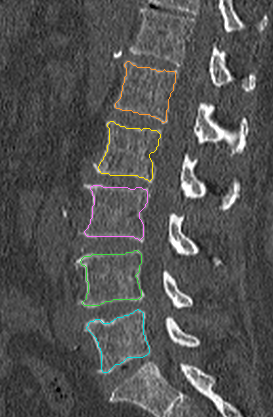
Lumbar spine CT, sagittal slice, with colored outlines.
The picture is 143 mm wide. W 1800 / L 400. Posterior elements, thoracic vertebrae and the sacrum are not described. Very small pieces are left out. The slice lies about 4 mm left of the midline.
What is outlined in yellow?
The L2 body. Mean attenuation inside L2: about 160 HU.
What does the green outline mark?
The cancellous bone of the L4 body. The cancellous bone of L4 measures about 160 HU.
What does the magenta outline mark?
The L3 body. Mean attenuation inside L3: about 150 HU.
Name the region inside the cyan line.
The cancellous bone of the L5 body. The cancellous bone of L5 measures about 200 HU.
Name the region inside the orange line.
The cancellous bone of the L1 body.